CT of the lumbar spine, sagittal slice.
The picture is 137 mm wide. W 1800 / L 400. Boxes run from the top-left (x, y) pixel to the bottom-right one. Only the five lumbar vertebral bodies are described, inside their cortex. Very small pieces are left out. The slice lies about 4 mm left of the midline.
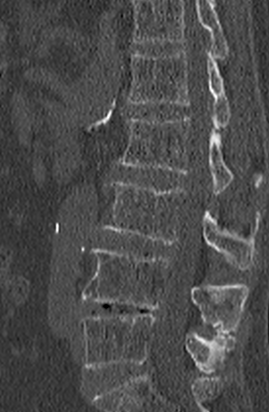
Lumbar vertebral bodies on this slice: L1, L2, L3, L4 and L5. The cancellous bone measures about 40 HU at L1, 40 HU at L2, 50 HU at L3, 20 HU at L4 and 30 HU at L5. The angle between the upper endplate of L1 and the lower endplate of L5 is under 10°.
L1 vertebral body: box (129, 52) to (186, 104).
L2 vertebral body: box (125, 121) to (188, 170).
The L3 vertebral body is at box (105, 184) to (182, 242).
The L4 vertebral body is at box (88, 252) to (166, 306).
L5 vertebral body: box (84, 315) to (153, 366).